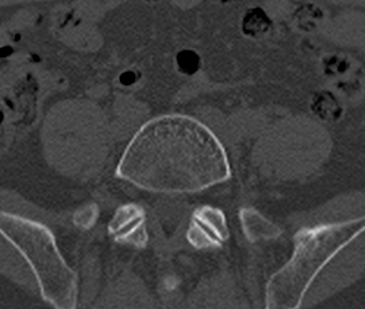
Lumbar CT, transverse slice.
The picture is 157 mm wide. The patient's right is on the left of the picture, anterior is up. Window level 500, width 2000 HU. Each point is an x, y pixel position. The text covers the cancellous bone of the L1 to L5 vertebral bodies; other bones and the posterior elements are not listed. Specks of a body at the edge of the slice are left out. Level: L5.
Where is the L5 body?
(176, 153).
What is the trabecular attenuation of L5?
Trabecular attenuation at L5 is about 80 HU.